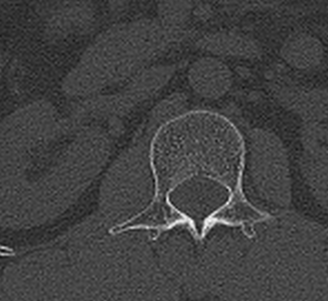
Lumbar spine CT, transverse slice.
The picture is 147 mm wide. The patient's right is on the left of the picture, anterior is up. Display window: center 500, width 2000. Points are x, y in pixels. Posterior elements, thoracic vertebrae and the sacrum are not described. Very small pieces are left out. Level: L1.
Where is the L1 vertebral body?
(204, 142).
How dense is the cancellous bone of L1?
Mean attenuation inside L1: about 80 HU.